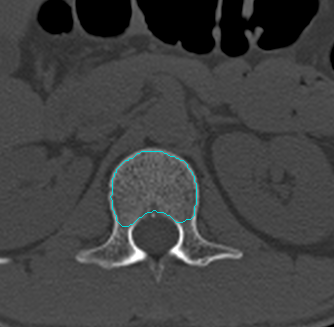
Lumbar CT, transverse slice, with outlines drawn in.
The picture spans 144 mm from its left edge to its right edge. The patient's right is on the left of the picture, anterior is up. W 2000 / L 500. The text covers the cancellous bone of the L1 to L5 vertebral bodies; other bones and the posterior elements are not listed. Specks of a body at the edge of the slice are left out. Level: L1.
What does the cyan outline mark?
The cancellous bone of the L1 body. The cancellous bone of L1 measures about 200 HU.